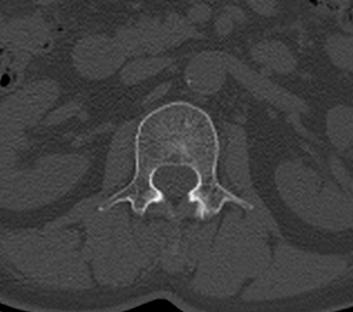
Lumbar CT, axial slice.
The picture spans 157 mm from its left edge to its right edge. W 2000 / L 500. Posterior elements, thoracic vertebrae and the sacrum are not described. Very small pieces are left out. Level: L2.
The slice cuts through the L2 vertebral body. It measures about 34 mm across and 31 mm from front to back on this slice. The cancellous bone of L2 measures about 160 HU.